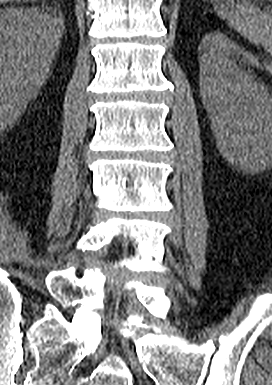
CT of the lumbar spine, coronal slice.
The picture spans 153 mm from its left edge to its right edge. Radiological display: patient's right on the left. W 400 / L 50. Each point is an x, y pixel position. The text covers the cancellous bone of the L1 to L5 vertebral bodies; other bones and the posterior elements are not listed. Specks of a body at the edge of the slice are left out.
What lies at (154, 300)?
The L5 vertebral body.
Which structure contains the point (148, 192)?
The L3 vertebral body.
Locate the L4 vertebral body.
(99, 236); (149, 235).
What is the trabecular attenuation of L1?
The cancellous bone of L1 measures about 200 HU.